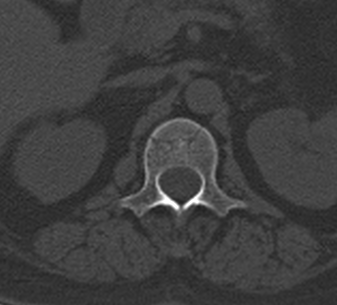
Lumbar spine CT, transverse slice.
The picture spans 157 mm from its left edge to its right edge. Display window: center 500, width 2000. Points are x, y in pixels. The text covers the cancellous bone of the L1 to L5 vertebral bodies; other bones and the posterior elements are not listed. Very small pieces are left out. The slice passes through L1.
Findings: The L1 vertebral body is shown. It measures about 31 mm across and 26 mm from front to back on this slice.
L1 body: (179, 142).